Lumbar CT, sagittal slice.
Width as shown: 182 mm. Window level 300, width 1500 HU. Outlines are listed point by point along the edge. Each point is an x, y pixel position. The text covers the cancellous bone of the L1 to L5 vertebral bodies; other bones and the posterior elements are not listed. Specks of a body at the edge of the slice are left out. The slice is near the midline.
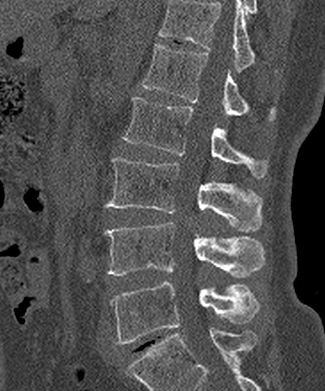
Findings: Lumbar vertebral bodies on this slice: L1, L2, L3, L4 and L5. Trabecular attenuation: 90 HU at L1, 70 HU at L2, 60 HU at L3, 100 HU at L4 and 80 HU at L5. Lordosis from the top of L1 to the bottom of L5 measures about 25°.
Position of the body of L1: outline (157, 48) (206, 55) (196, 79) (196, 99) (162, 89) (148, 89) (144, 85) (151, 73).
The body of L2 is at outline (136, 98) (167, 107) (191, 108) (181, 131) (183, 154) (125, 140) (134, 119).
The body of L3 is at outline (116, 160) (152, 167) (176, 167) (174, 178) (166, 184) (166, 189) (171, 194) (171, 209) (115, 206).
The body of L4 is at outline (167, 224) (173, 229) (171, 240) (162, 250) (169, 253) (170, 267) (161, 269) (149, 265) (144, 269) (131, 269) (121, 274) (112, 272) (114, 231) (158, 228).
Position of the body of L5: outline (165, 285) (171, 287) (171, 307) (178, 324) (144, 331) (121, 343) (121, 326) (114, 301) (122, 295).